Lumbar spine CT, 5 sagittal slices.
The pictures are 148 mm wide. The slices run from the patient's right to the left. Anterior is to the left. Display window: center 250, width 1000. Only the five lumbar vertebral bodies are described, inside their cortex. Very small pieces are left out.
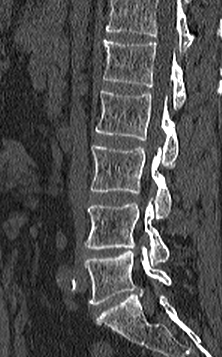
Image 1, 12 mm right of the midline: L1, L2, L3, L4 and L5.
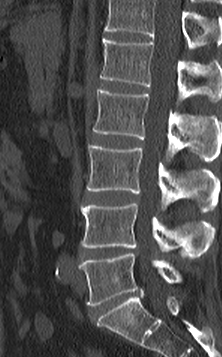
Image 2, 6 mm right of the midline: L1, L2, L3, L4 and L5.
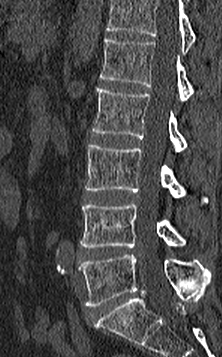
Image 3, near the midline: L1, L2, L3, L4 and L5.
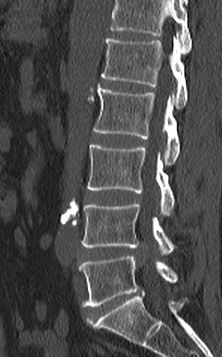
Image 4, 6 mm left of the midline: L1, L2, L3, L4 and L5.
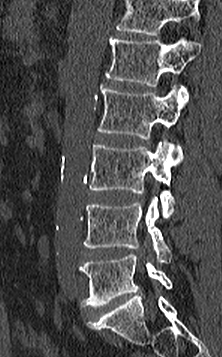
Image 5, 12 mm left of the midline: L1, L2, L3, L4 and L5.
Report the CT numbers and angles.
Trabecular attenuation: 100 HU at L1, 100 HU at L2, 100 HU at L3, 100 HU at L4 and 130 HU at L5. The angle between the upper endplate of L1 and the lower endplate of L5 is about 25°. Inside its endplates, L1 is about 25 mm high at the front, 24 mm centrally and 27 mm at the back. Heights of L4 within the cortex: about 27 mm anterior, 23 mm central, 26 mm posterior.